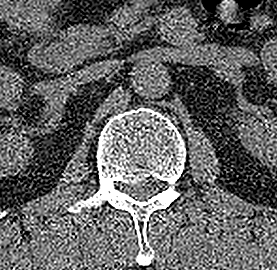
Lumbar spine CT, transverse slice.
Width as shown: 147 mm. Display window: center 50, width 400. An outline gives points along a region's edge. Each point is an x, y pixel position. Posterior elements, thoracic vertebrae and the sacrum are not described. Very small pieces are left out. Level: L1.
Findings: The slice cuts through the L1 vertebral body. Cross-sectional area of the cancellous bone of L1: about 13.0 cm².
Position of the body of L1: outline 139,111 161,116 177,132 182,145 179,174 172,180 151,173 105,181 99,161 103,134 113,120.